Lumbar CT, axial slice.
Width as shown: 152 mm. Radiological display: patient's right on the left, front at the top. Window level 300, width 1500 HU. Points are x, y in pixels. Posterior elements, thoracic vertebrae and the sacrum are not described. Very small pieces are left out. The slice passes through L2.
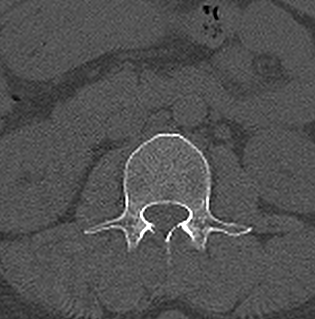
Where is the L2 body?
(167, 168).
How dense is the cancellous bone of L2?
Mean attenuation inside L2: about 140 HU.